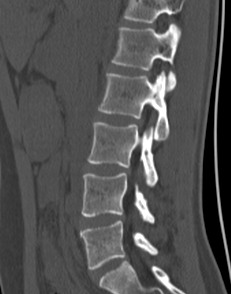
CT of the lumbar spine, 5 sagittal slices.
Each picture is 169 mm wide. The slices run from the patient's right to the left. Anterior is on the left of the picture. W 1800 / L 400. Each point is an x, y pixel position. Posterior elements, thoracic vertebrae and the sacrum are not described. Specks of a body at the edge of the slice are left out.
Image 1, 12 mm right of the midline: L1 body at (137, 47); L2 body at (125, 95); L3 body at (112, 144); L4 body at (102, 193); L5 body at (102, 242).
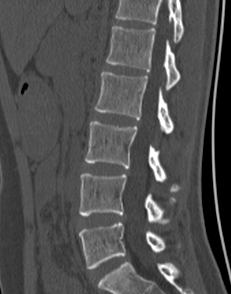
Image 2, 6 mm right of the midline: L1 body at (130, 47); L2 body at (120, 95); L3 body at (111, 144); L4 body at (99, 193); L5 body at (99, 242).
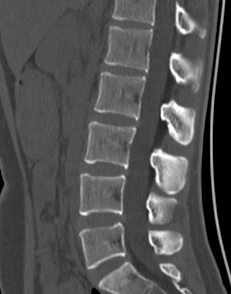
Image 3, near the midline: L1 body at (126, 47); L2 body at (118, 95); L3 body at (107, 143); L4 body at (99, 193); L5 body at (99, 243).
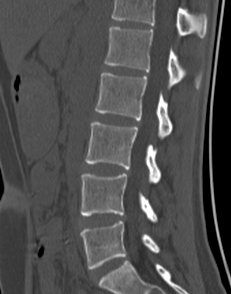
Image 4, 6 mm left of the midline: L1 body at (126, 47); L2 body at (118, 95); L3 body at (112, 144); L4 body at (100, 193); L5 body at (102, 243).
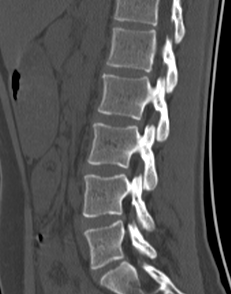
Image 5, 12 mm left of the midline: L1 body at (134, 48); L2 body at (123, 95); L3 body at (113, 144); L4 body at (103, 193); L5 body at (105, 242).
Trabecular attenuation: 190 HU at L1, 200 HU at L2, 200 HU at L3, 200 HU at L4 and 240 HU at L5. The angle between the upper endplate of L1 and the lower endplate of L5 is about 25°. Inside its endplates, L3 is about 28 mm high at the front, 25 mm centrally and 28 mm at the back. Heights of L5 within the cortex: about 27 mm anterior, 21 mm central, 22 mm posterior.